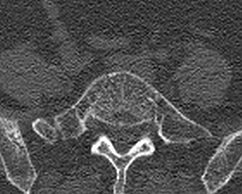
CT of the lumbar spine, 5 transverse slices.
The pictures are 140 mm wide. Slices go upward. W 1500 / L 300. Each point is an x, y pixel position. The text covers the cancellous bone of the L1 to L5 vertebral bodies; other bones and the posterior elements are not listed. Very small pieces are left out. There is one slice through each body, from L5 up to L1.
Image 1, axial: L5 body at (121, 97).
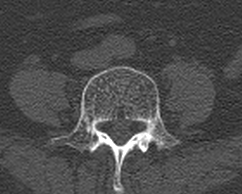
Image 2, axial: L4 body at (117, 90).
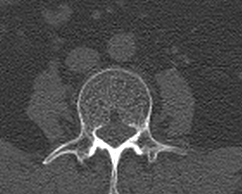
Image 3, axial: L3 body at (114, 91).
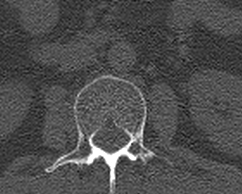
Image 4, axial: L2 body at (106, 97).
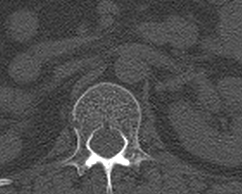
Image 5, axial: L1 body at (105, 104).
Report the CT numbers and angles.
Trabecular attenuation: 80 HU at L1, 70 HU at L2, 80 HU at L3, 70 HU at L4 and 100 HU at L5.